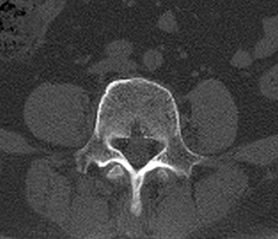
Lumbar spine CT, three planes.
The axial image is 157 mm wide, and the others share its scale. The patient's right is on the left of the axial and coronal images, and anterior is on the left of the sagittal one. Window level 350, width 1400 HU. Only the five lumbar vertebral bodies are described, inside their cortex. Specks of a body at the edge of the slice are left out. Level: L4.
Image 1, axial: L4, about 150 HU.
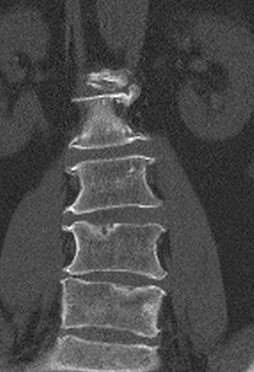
Image 2, coronal: L2, L3, L4 and L5.
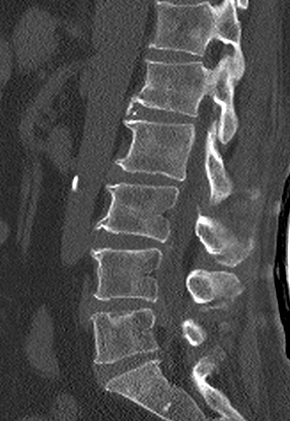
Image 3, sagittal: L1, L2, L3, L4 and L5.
Summary: The cancellous bone measures about 150 HU at L1, 160 HU at L2, 150 HU at L3, 140 HU at L4 and 170 HU at L5. Lordosis from the top of L1 to the bottom of L5 measures about 20°. The coronal angle between L2 and L5 is about 14°. Inside its endplates, L2 is about 29 mm high at the front, 27 mm centrally and 32 mm at the back. Heights of L3 within the cortex: about 28 mm anterior, 27 mm central, 31 mm posterior.